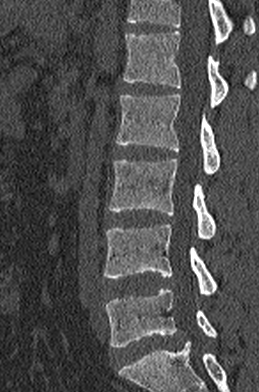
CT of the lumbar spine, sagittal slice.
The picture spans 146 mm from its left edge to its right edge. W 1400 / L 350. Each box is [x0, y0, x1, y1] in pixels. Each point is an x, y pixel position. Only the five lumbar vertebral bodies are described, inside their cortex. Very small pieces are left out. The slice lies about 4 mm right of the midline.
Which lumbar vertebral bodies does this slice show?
L1, L2, L3, L4 and L5.
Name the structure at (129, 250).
The body of L4.
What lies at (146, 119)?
The body of L2.
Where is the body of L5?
Box [108, 290, 175, 347].
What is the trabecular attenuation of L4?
The cancellous bone of L4 measures about 240 HU.